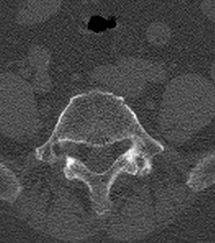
CT of the lumbar spine, 5 transverse slices.
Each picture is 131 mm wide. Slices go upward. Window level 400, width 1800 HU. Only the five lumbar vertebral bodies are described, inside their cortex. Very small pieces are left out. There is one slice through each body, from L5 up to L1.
Image 1, axial: L5, about 60 HU.
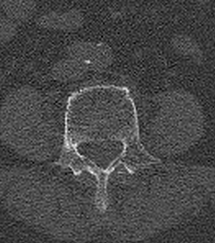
Image 2, axial: L4, about 70 HU.
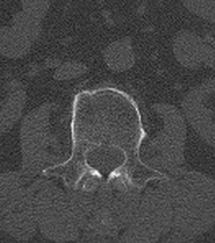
Image 3, axial: L3, about 60 HU.
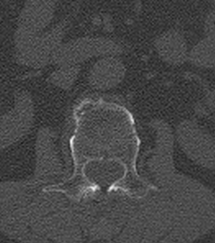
Image 4, axial: L2, about 70 HU.
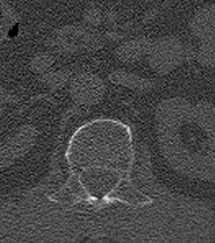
Image 5, axial: L1, about 70 HU.
Trabecular attenuation: 60 HU at L1, 60 HU at L2, 70 HU at L3, 60 HU at L4 and 70 HU at L5.